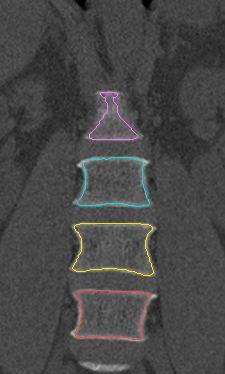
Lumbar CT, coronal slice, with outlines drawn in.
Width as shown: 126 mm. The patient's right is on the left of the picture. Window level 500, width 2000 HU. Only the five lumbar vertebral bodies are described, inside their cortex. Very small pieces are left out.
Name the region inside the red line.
The L5 body. Mean attenuation inside L5: about 150 HU.
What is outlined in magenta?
The cancellous bone of the L2 body.
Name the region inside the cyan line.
The cancellous bone of the L3 body.
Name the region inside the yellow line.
The cancellous bone of the L4 body.